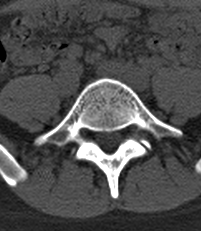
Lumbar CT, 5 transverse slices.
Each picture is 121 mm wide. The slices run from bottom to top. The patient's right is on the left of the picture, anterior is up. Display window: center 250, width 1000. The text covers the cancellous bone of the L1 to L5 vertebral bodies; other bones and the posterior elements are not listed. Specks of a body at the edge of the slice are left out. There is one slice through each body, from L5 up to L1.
Image 1, axial: L5, about 250 HU.
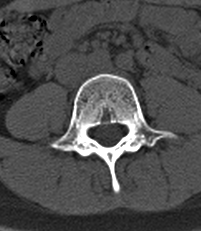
Image 2, axial: L4, about 230 HU.
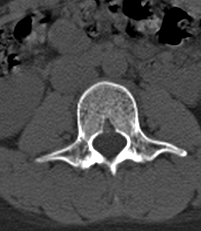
Image 3, axial: L3, about 200 HU.
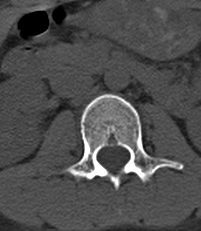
Image 4, axial: L2, about 210 HU.
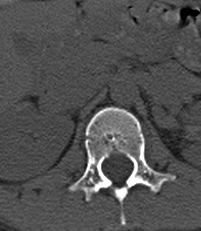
Image 5, axial: L1, about 220 HU.
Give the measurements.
- Trabecular attenuation: 230 HU at L1, 230 HU at L2, 240 HU at L3, 240 HU at L4 and 260 HU at L5.